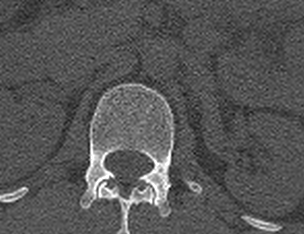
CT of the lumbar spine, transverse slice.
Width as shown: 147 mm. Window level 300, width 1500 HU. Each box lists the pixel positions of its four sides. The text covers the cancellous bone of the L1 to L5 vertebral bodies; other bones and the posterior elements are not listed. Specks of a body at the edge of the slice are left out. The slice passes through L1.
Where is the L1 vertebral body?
Box left=92, top=86, right=171, bottom=159.
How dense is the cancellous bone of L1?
The cancellous bone of L1 measures about 190 HU.